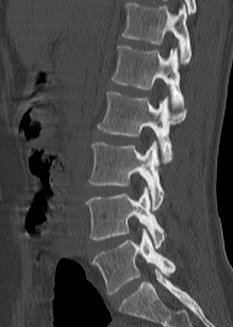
Lumbar CT, 5 sagittal slices.
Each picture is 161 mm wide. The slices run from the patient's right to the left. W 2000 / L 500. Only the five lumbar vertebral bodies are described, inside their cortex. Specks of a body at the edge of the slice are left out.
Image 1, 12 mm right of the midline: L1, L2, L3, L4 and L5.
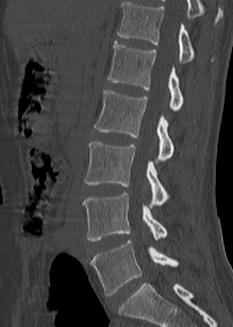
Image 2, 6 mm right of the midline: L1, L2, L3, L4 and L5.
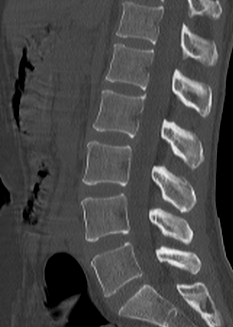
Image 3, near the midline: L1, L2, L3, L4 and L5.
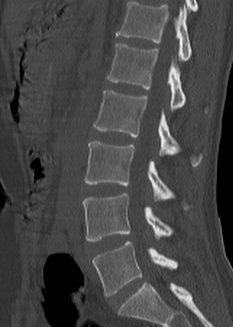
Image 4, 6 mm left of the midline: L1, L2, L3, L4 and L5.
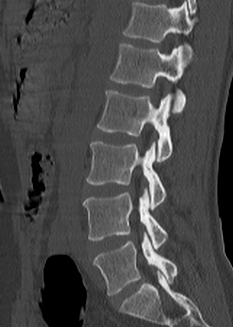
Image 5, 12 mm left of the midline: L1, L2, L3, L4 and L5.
Summary: The cancellous bone measures about 200 HU at L1, 200 HU at L2, 210 HU at L3, 220 HU at L4 and 220 HU at L5. The angle between the upper endplate of L1 and the lower endplate of L5 is about 45°. Inside its endplates, L1 is about 26 mm high at the front, 23 mm centrally and 25 mm at the back. Heights of L4 within the cortex: about 28 mm anterior, 23 mm central, 24 mm posterior.